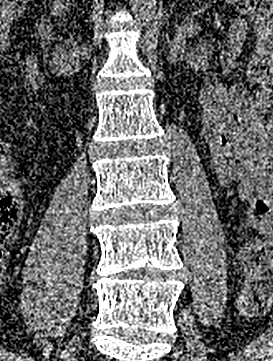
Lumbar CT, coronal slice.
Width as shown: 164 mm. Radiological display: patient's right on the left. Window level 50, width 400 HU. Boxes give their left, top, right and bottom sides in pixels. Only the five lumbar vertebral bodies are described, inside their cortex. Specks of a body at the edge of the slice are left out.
Findings: Lumbar vertebral bodies on this slice: L1, L2, L3, L4 and L5. Trabecular attenuation: 120 HU at L2, 130 HU at L3, 140 HU at L4 and 160 HU at L5.
Body of L1: box left=101, top=33, right=146, bottom=75.
Position of the body of L2: box left=96, top=91, right=163, bottom=139.
The body of L3 is at box left=94, top=156, right=174, bottom=209.
Position of the body of L4: box left=96, top=220, right=181, bottom=274.
The body of L5 is at box left=94, top=280, right=182, bottom=332.